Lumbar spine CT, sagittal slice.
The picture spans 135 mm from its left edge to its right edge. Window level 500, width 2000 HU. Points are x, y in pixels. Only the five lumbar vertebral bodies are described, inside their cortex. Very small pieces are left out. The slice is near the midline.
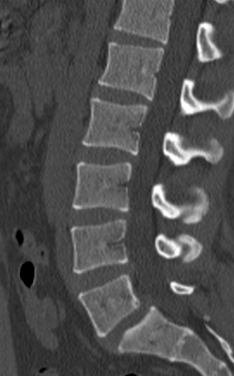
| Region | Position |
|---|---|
| body of L1 | (129, 68) |
| body of L2 | (109, 119) |
| body of L3 | (99, 186) |
| body of L4 | (89, 252) |
| body of L5 | (106, 304) |
The slice shows the L1, L2, L3, L4 and L5 vertebral bodies. Trabecular attenuation: 280 HU at L1, 270 HU at L2, 260 HU at L3, 270 HU at L4 and 270 HU at L5. Lordosis from the top of L1 to the bottom of L5 measures about 40°.